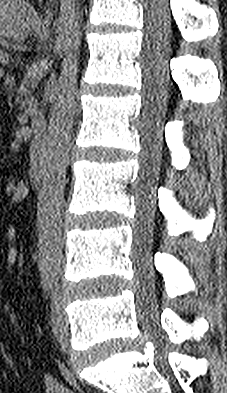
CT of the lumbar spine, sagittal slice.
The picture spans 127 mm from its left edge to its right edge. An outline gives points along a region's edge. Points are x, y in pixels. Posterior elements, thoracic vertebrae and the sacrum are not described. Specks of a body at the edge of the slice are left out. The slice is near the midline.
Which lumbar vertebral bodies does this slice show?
L1, L2, L3, L4 and L5.
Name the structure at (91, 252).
The L4 vertebral body.
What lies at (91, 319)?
The L5 vertebral body.
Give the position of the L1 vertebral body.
Outline 117,33 138,33 141,36 137,44 137,55 132,61 137,68 140,85 86,80 92,63 89,36 118,37 115,34.
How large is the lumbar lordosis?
The angle from the top of L1 to the bottom of L5 measures less than 10°.